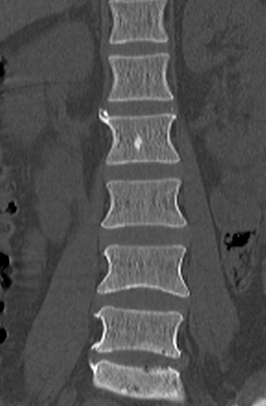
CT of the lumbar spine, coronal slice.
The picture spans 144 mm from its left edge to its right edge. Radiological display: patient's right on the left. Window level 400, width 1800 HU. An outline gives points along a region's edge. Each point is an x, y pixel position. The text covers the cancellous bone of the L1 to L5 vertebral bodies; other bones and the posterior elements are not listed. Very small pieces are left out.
- The slice cuts through L1, L2, L3, L4 and L5.
- Trabecular attenuation: 240 HU at L1, 300 HU at L2, 250 HU at L3, 210 HU at L4 and 260 HU at L5.
The body of L1 is at outline 149,55 167,55 163,79 171,98 111,100 117,83 111,57.
Position of the body of L2: outline 166,114 173,117 168,128 168,142 177,156 176,162 108,163 116,144 115,131 109,124 111,118 147,118.
The body of L3 is at outline 153,180 179,181 175,204 184,225 105,226 114,201 111,182.
The body of L4 is at outline 110,247 183,247 179,275 188,295 146,284 99,291 110,274.
The body of L5 is at outline 105,308 129,313 180,314 174,336 179,355 174,357 163,349 142,347 99,350 95,346 104,340 106,332 105,321 100,317.